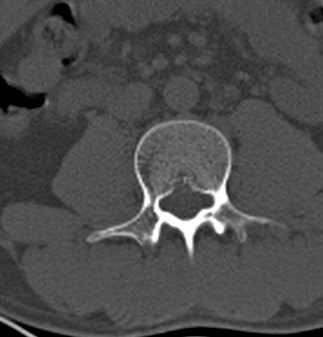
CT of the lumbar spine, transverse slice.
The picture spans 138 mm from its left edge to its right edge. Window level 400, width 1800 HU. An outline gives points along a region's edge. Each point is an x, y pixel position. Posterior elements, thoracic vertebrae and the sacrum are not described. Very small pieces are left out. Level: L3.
The slice cuts through the L3 vertebral body. Here it is about 41 mm across and 33 mm from front to back. Mean attenuation inside L3: about 180 HU.
{"L3 body": "outline 182,122 212,128 226,141 231,160 224,183 206,191 178,180 164,196 152,199 137,172 137,151 155,128"}